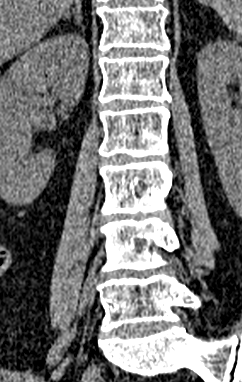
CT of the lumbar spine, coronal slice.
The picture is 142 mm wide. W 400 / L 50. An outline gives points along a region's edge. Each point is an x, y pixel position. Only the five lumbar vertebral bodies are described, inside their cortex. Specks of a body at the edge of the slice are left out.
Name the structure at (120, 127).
The L2 vertebral body.
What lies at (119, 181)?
The L3 vertebral body.
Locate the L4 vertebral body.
Outline 121,223 133,224 138,229 128,248 136,260 131,266 109,267 114,259 114,255 110,251 107,228 113,224; outline 148,223 160,223 167,228 173,236 172,243 170,245 161,243 158,234 154,230 148,229.
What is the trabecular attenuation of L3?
Mean attenuation inside L3: about 160 HU.